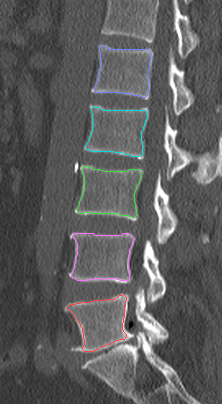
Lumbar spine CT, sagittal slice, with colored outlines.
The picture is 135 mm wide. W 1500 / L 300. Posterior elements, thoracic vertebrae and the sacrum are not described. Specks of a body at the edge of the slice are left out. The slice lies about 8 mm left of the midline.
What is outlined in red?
The cancellous bone of the L5 body. The cancellous bone of L5 measures about 210 HU.
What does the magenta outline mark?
The cancellous bone of the L4 body.
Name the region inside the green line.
The cancellous bone of the L3 body. Trabecular attenuation at L3 is about 160 HU.
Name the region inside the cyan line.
The cancellous bone of the L2 body. Mean attenuation inside L2: about 160 HU.
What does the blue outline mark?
The cancellous bone of the L1 body. Trabecular attenuation at L1 is about 170 HU.